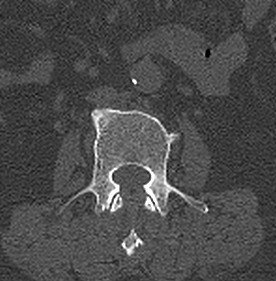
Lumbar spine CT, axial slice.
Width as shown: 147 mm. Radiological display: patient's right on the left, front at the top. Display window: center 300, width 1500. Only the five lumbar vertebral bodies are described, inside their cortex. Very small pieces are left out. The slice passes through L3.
The slice cuts through the L3 vertebral body. Here it is about 39 mm across and 34 mm from front to back.